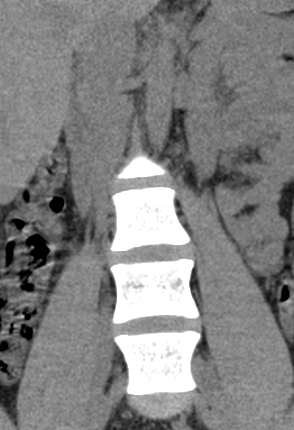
CT of the lumbar spine, coronal slice.
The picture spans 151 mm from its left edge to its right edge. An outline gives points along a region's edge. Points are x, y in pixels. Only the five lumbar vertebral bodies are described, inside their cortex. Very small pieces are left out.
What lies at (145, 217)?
The L3 body.
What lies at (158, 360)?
The L5 body.
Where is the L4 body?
Outline 185,262 191,262 187,271 186,290 195,316 154,312 117,320 120,307 117,267.